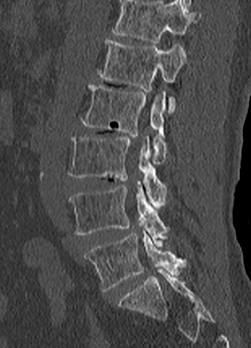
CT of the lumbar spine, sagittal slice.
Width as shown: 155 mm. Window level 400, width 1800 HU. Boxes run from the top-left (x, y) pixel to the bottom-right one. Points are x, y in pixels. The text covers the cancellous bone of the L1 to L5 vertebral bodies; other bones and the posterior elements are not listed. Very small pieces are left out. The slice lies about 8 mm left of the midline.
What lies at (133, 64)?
The L1 vertebral body.
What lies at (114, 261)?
The L5 vertebral body.
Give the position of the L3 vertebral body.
Box (71, 139) to (126, 178).
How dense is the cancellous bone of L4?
Trabecular attenuation at L4 is about 60 HU.